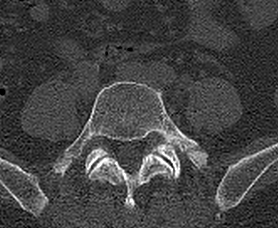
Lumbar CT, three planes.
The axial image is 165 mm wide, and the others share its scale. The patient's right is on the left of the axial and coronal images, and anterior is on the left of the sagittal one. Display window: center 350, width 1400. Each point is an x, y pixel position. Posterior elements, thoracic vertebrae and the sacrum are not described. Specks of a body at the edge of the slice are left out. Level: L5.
Image 1, axial: body of L5 at (125, 111).
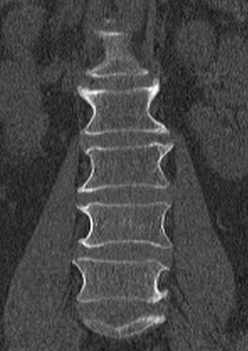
Image 2, coronal: body of L1 at (119, 66); body of L2 at (128, 111); body of L3 at (134, 165); body of L4 at (111, 222); body of L5 at (103, 279).
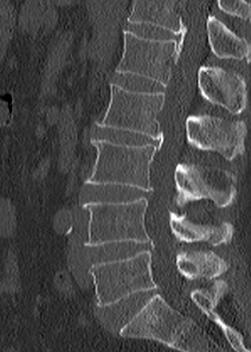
Image 3, sagittal: body of L1 at (143, 58); body of L2 at (131, 111); body of L3 at (119, 164); body of L4 at (111, 222); body of L5 at (114, 279).
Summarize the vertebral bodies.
The cancellous bone measures about 100 HU at L1, 100 HU at L2, 90 HU at L3, 90 HU at L4 and 110 HU at L5. The angle between the upper endplate of L1 and the lower endplate of L5 is about 30°. Heights of L4 within the cortex: about 25 mm anterior, 21 mm central, 25 mm posterior. Heights of L3 within the cortex: about 26 mm anterior, 22 mm central, 26 mm posterior.